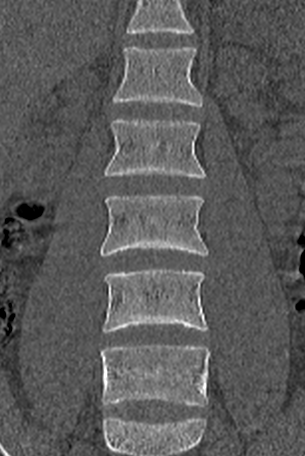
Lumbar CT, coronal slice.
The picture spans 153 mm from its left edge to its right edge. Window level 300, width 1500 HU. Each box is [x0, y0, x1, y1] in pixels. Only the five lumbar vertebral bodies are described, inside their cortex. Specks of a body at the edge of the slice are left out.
Findings: The slice shows the L1, L2, L3, L4 and L5 vertebral bodies. The cancellous bone measures about 190 HU at L1, 180 HU at L2, 200 HU at L3, 230 HU at L4 and 240 HU at L5.
Position of the body of L1: box [115, 49, 200, 105].
Position of the body of L2: box [107, 123, 202, 175].
Position of the body of L3: box [103, 196, 206, 254].
Body of L4: box [105, 272, 204, 330].
Body of L5: box [103, 347, 208, 405].